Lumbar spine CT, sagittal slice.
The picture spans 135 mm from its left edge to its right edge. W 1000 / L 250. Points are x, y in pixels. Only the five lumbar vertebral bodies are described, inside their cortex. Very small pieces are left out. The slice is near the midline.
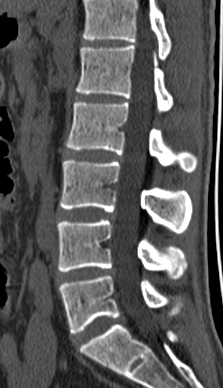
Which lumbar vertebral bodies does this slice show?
L1, L2, L3, L4 and L5.
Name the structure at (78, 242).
The body of L4.
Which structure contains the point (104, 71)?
The body of L1.
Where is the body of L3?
(83, 184).
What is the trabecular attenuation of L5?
Mean attenuation inside L5: about 220 HU.